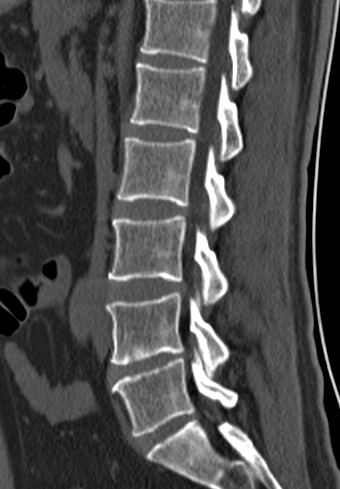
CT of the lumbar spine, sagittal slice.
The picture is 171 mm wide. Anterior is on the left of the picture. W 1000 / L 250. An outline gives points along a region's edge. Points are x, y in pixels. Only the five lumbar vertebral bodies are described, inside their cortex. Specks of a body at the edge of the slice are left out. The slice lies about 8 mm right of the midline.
Body of L1: outline 144,66 156,71 202,71 200,92 195,100 195,129 156,121 133,121 139,104 138,68.
The body of L2 is at outline 129,139 156,146 192,143 185,202 165,196 120,197 128,167.
Position of the body of L3: outline 119,220 133,224 180,220 180,277 177,279 160,273 114,278 119,246 116,223.
Position of the body of L4: outline 174,294 179,298 176,328 179,350 164,348 138,353 117,364 115,322 109,307 158,302.
Position of the body of L5: outline 176,363 182,367 182,388 190,410 172,414 135,434 128,400 118,385.
- The slice shows the L1, L2, L3, L4 and L5 vertebral bodies.
- The cancellous bone measures about 160 HU at L1, 170 HU at L2, 150 HU at L3, 140 HU at L4 and 150 HU at L5.